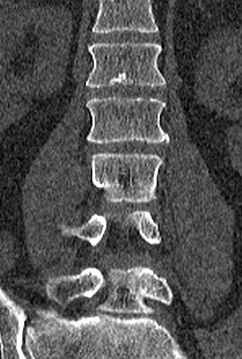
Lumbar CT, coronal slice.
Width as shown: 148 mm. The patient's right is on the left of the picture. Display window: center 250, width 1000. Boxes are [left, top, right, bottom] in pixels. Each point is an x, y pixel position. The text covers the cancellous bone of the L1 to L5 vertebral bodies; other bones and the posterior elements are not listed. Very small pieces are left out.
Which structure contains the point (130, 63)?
The body of L1.
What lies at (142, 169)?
The body of L3.
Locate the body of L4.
Box [136, 214, 156, 238].